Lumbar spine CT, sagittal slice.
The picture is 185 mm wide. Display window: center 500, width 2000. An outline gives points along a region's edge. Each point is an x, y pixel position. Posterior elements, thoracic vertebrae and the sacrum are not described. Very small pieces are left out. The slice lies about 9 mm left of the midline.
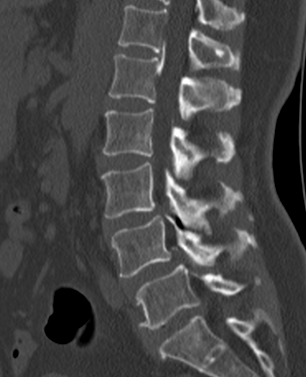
L1 vertebral body: outline 117,56 140,61 161,61 151,81 153,100 144,96 114,97 110,94 117,76.
Position of the L2 vertebral body: outline 149,112 152,114 148,130 150,154 135,150 116,152 112,155 105,153 110,135 107,114 140,115.
Position of the L3 vertebral body: outline 148,165 151,209 137,208 108,218 106,214 110,194 105,176 110,173 137,171.
Position of the L4 vertebral body: outline 158,218 163,226 163,247 168,258 148,262 130,277 123,277 120,252 114,245 114,237 122,231 147,227.
L5 vertebral body: outline 180,269 185,271 186,285 198,303 182,305 164,321 151,327 147,324 150,317 145,305 138,299 138,294 149,283 168,278.
The slice shows the L1, L2, L3, L4 and L5 vertebral bodies. The cancellous bone measures about 150 HU at L1, 170 HU at L2, 160 HU at L3, 150 HU at L4 and 160 HU at L5.